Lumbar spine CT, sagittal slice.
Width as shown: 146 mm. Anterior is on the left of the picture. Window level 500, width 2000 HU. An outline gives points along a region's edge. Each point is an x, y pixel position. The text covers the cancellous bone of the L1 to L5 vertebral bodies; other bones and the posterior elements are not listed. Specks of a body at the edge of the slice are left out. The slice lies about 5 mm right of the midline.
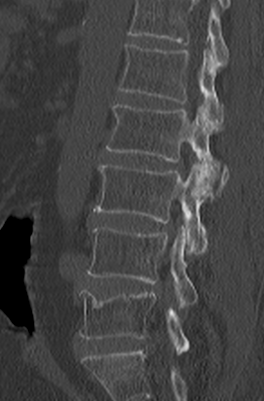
The slice shows the L1, L2, L3, L4 and L5 vertebral bodies.
Position of the L1 body: outline 129,46 147,52 186,53 181,76 183,102 121,89 129,66.
Position of the L2 body: outline 116,106 156,113 183,110 178,160 156,153 112,151 110,140 119,120.
Position of the L3 body: outline 106,165 151,174 175,172 179,177 169,201 167,220 139,212 103,212.
The L4 body is at outline 100,227 125,234 164,234 154,267 155,280 94,276 96,231.
Position of the L5 body: outline 83,292 95,301 152,294 153,302 144,315 144,334 83,335 87,323.